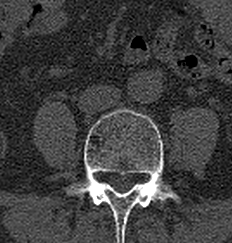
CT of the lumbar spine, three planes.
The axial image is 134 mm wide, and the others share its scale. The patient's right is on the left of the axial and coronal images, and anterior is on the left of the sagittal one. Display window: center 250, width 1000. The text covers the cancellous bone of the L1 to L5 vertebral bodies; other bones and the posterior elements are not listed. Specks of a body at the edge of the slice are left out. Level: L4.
Image 1, axial: L4, about 80 HU.
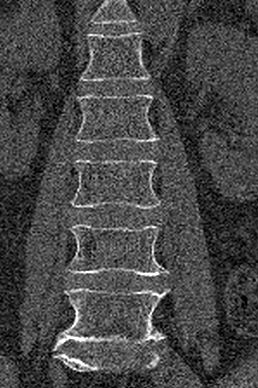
Image 2, coronal: L1, L2, L3, L4 and L5.
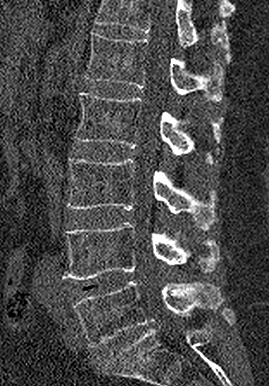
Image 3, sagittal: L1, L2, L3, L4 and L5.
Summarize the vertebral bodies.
Trabecular attenuation: 80 HU at L1, 80 HU at L2, 80 HU at L3, 80 HU at L4 and 90 HU at L5. The angle between the upper endplate of L1 and the lower endplate of L5 is about 30°. Heights of L3 within the cortex: about 27 mm anterior, 24 mm central, 26 mm posterior. Inside its endplates, L4 is about 27 mm high at the front, 22 mm centrally and 26 mm at the back.